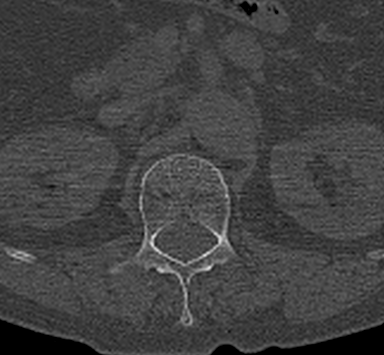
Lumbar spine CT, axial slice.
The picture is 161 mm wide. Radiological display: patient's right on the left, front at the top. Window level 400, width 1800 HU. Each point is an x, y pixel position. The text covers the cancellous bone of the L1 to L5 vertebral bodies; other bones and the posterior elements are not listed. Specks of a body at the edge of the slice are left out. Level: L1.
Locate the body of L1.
(181, 186).
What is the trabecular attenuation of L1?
Trabecular attenuation at L1 is about 60 HU.